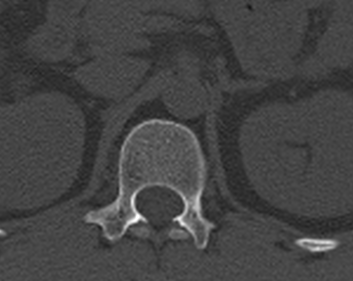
Lumbar CT, axial slice.
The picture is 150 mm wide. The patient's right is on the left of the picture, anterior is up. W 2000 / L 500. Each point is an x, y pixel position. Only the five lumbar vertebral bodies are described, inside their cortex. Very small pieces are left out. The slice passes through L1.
L1 vertebral body: (157, 152).
The slice cuts through the L1 vertebral body. It measures about 34 mm across and 31 mm from front to back on this slice. Trabecular attenuation at L1 is about 170 HU.